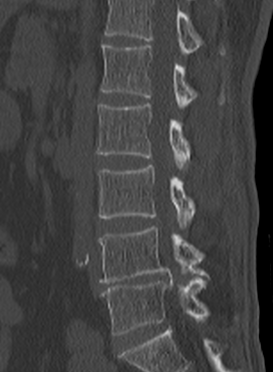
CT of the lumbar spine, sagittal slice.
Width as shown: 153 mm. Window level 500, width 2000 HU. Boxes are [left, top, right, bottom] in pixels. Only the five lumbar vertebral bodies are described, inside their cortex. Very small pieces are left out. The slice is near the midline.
Lumbar vertebral bodies on this slice: L1, L2, L3, L4 and L5.
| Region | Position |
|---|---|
| L1 body | box [103, 46, 150, 96] |
| L2 body | box [99, 106, 149, 155] |
| L3 body | box [101, 168, 153, 217] |
| L4 body | box [101, 228, 159, 285] |
| L5 body | box [108, 282, 163, 336] |